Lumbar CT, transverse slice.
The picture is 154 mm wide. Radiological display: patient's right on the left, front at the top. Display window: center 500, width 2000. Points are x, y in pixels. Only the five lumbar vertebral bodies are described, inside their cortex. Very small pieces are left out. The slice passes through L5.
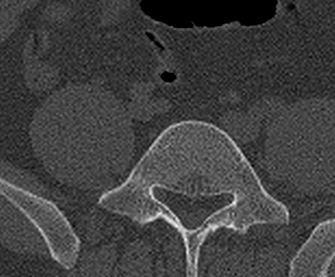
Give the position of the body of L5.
(191, 157).
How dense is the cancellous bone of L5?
The cancellous bone of L5 measures about 190 HU.